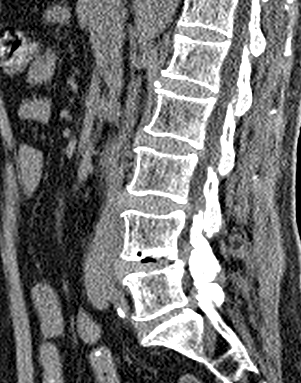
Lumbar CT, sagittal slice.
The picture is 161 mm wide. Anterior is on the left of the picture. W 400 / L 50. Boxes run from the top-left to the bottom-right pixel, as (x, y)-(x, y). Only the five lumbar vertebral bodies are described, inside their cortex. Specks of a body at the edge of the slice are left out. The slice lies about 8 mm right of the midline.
The slice cuts through L1, L2, L3, L4 and L5. The cancellous bone measures about 100 HU at L1, 80 HU at L2, 90 HU at L3, 90 HU at L4 and 110 HU at L5.
Body of L1: box (167, 39)-(225, 88).
Position of the body of L2: box (147, 91)-(212, 145).
The body of L3 is at box (130, 149)-(194, 201).
The body of L4 is at box (124, 212)-(181, 258).
The body of L5 is at box (126, 271)-(183, 319).